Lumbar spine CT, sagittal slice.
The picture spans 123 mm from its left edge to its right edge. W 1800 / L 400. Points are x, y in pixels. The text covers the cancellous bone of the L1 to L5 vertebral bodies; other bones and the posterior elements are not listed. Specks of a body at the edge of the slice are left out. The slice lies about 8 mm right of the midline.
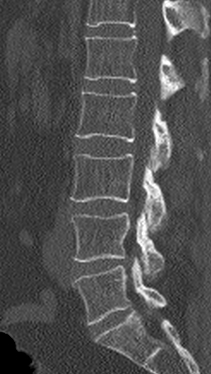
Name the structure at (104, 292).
The L5 body.
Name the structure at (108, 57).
The L1 body.
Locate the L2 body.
(105, 115).
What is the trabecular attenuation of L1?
Mean attenuation inside L1: about 100 HU.